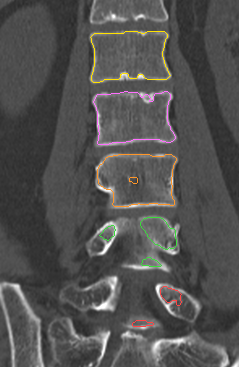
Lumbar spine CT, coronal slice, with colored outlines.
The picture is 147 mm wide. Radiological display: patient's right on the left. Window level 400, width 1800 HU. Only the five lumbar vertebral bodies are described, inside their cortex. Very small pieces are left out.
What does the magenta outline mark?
The L2 body. Trabecular attenuation at L2 is about 160 HU.
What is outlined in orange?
The L3 body.
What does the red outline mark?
The cancellous bone of the L5 body.
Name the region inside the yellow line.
The L1 body.
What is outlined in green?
The L4 body.